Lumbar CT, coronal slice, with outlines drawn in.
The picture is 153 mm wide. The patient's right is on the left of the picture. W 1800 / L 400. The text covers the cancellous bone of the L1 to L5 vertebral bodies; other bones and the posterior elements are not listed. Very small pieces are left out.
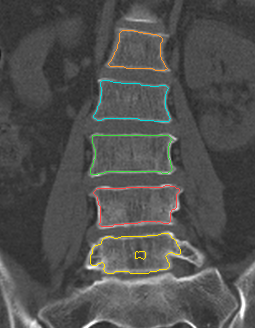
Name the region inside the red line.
The L4 vertebral body.
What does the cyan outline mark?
The L2 vertebral body. Trabecular attenuation at L2 is about 130 HU.
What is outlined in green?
The L3 vertebral body. The cancellous bone of L3 measures about 140 HU.
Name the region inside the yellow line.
The L5 vertebral body. The cancellous bone of L5 measures about 210 HU.
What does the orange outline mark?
The cancellous bone of the L1 vertebral body.